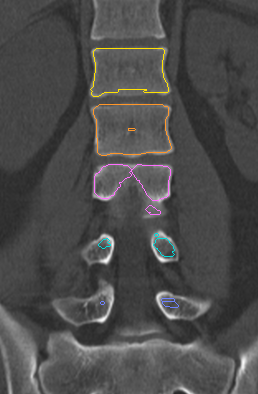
Lumbar CT, coronal slice, with regions outlined in color.
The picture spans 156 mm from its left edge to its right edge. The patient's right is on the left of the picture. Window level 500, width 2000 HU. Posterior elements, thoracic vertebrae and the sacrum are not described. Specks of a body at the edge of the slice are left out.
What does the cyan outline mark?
The cancellous bone of the L4 vertebral body.
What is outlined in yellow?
The L1 vertebral body.
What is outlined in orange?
The L2 vertebral body.
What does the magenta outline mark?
The cancellous bone of the L3 vertebral body.
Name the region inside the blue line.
The cancellous bone of the L5 vertebral body.